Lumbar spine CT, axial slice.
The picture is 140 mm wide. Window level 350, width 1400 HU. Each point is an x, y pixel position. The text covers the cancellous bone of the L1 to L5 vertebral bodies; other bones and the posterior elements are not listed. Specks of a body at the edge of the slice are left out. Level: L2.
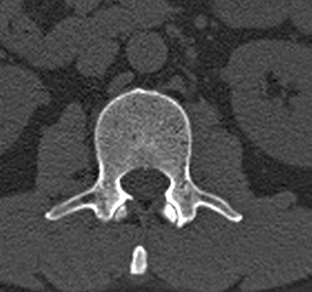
{"L2 body": "(138, 128)"}
The L2 vertebral body is shown. It measures about 41 mm across and 38 mm from front to back on this slice.